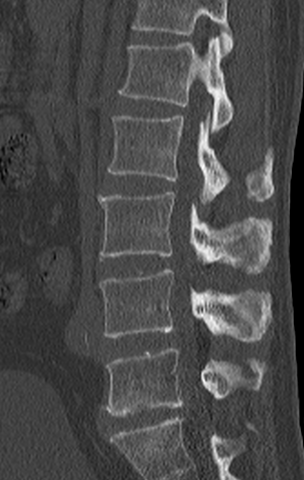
Lumbar CT, sagittal slice.
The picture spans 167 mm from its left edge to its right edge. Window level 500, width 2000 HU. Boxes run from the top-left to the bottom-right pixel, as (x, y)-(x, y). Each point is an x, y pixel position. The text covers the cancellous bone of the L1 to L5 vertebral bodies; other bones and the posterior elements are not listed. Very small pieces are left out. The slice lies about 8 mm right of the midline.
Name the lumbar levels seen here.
L1, L2, L3, L4 and L5.
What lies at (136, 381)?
The L5 body.
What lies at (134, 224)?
The L3 body.
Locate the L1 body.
Box (122, 45)-(193, 103).
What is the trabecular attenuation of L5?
Trabecular attenuation at L5 is about 140 HU.